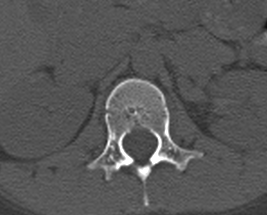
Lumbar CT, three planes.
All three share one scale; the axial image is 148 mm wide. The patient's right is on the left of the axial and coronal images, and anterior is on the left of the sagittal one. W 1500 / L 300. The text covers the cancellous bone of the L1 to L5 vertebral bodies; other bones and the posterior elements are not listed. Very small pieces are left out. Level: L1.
Image 1, axial: L1, about 220 HU.
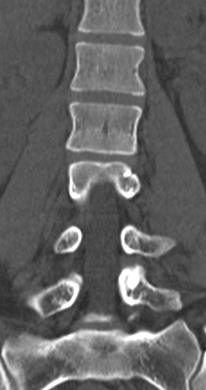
Image 2, coronal: L1, L2 and L3.
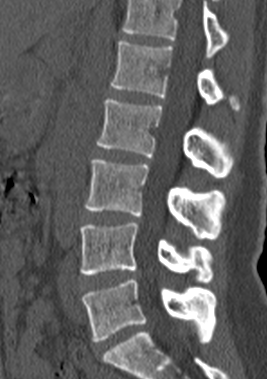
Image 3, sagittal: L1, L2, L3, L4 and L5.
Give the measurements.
The cancellous bone measures about 230 HU at L1, 230 HU at L2, 240 HU at L3, 240 HU at L4 and 260 HU at L5. The angle between the upper endplate of L1 and the lower endplate of L5 is about 25°. Inside its endplates, L1 is about 24 mm high at the front, 23 mm centrally and 26 mm at the back. Inside its endplates, L4 is about 24 mm high at the front, 21 mm centrally and 22 mm at the back.